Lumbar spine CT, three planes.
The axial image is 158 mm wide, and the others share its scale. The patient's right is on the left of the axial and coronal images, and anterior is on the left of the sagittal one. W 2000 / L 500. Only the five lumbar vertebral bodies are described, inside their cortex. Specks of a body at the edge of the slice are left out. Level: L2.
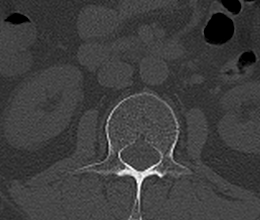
Image 1, axial: L2, about 70 HU.
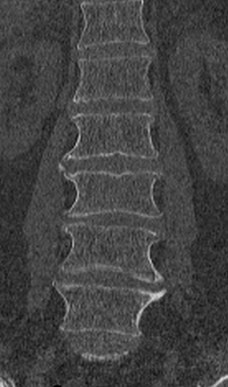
Image 2, coronal: L1, L2, L3, L4 and L5.
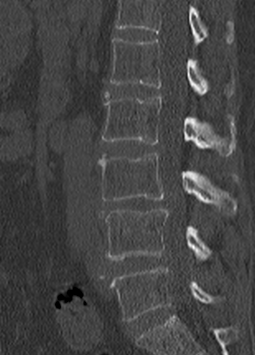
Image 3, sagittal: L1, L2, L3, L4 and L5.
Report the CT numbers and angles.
- The cancellous bone measures about 80 HU at L1, 80 HU at L2, 80 HU at L3, 80 HU at L4 and 100 HU at L5.
- The angle between the upper endplate of L1 and the lower endplate of L5 is about 25°.
- Inside its endplates, L3 is about 26 mm high at the front, 22 mm centrally and 26 mm at the back.
- Inside its endplates, L2 is about 25 mm high at the front, 20 mm centrally and 28 mm at the back.